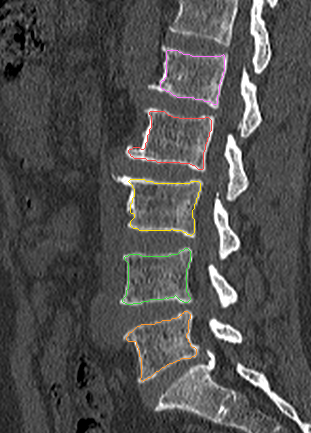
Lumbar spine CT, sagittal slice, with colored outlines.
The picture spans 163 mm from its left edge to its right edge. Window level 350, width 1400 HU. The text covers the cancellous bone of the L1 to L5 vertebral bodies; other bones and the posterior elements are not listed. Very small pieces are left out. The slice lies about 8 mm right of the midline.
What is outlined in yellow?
The cancellous bone of the L3 vertebral body.
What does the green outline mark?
The cancellous bone of the L4 vertebral body.
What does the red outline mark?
The cancellous bone of the L2 vertebral body.
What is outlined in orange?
The L5 vertebral body. Mean attenuation inside L5: about 200 HU.
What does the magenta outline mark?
The cancellous bone of the L1 vertebral body.